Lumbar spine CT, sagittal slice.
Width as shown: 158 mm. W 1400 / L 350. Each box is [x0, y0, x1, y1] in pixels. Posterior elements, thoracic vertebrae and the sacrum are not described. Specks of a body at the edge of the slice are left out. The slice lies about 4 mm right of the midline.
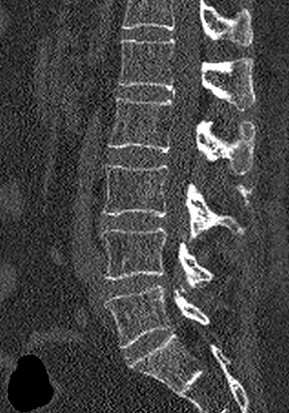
The body of L1 is at box [122, 41, 171, 85].
Position of the body of L2: box [111, 100, 169, 149].
Position of the body of L3: box [105, 167, 166, 213].
The body of L4 is at box [104, 230, 164, 277].
Position of the body of L5: box [107, 288, 168, 346].
The slice cuts through L1, L2, L3, L4 and L5. The angle between the upper endplate of L1 and the lower endplate of L5 is about 25°.